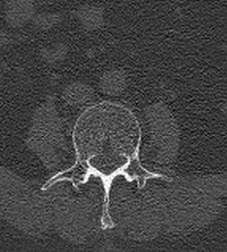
Lumbar spine CT, three planes.
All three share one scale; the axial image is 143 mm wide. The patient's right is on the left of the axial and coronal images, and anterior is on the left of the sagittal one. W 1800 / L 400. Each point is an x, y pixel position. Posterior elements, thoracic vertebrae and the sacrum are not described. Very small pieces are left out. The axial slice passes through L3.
Image 1, axial: L3 body at (105, 123).
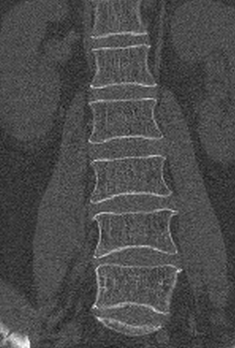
Image 2, coronal: L1 body at (116, 66); L2 body at (113, 119); L3 body at (131, 175); L4 body at (117, 230); L5 body at (150, 285).
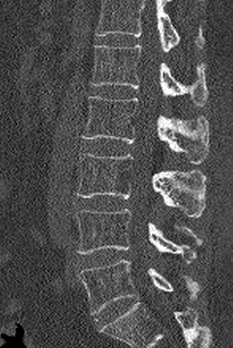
Image 3, sagittal: L1 body at (112, 65); L2 body at (109, 118); L3 body at (99, 175); L4 body at (97, 229); L5 body at (104, 283).
- The cancellous bone measures about 80 HU at L1, 70 HU at L2, 80 HU at L3, 70 HU at L4 and 100 HU at L5.
- The angle between the upper endplate of L1 and the lower endplate of L5 is about 25°.
- Inside its endplates, L3 is about 26 mm high at the front, 22 mm centrally and 24 mm at the back.
- Inside its endplates, L4 is about 26 mm high at the front, 20 mm centrally and 23 mm at the back.